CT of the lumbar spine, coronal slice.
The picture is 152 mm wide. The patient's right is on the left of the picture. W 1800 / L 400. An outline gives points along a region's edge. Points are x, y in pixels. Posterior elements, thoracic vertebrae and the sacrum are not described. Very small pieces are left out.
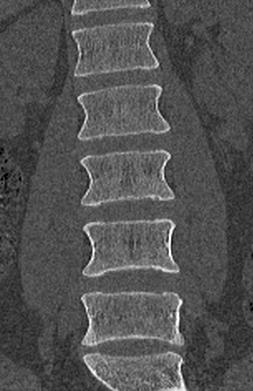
Position of the body of L1: outline 123,23 152,26 146,43 157,65 151,70 134,68 76,76 81,49 74,34 86,28.
Position of the body of L2: outline 153,85 159,88 156,108 168,125 167,131 79,137 88,119 81,96 124,86.
Position of the body of L3: outline 160,151 168,154 161,171 172,197 109,199 95,206 83,202 93,185 83,162 87,157.
Position of the body of L4: outline 163,220 172,225 168,251 176,272 161,267 114,267 95,276 84,273 94,258 94,243 86,226, except outline 128,242 137,242 136,248 130,249 128,247.
The body of L5 is at outline 93,292 174,294 179,300 176,331 182,344 149,335 119,335 86,345 93,319 83,297.
Findings: Lumbar vertebral bodies on this slice: L1, L2, L3, L4 and L5. Trabecular attenuation: 170 HU at L1, 180 HU at L2, 200 HU at L3, 200 HU at L4 and 180 HU at L5.